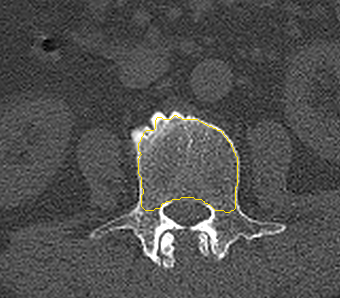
Lumbar CT, transverse slice, with outlines drawn in.
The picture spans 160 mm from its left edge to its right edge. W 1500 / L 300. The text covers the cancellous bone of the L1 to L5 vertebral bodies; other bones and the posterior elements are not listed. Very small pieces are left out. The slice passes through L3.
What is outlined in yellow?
The body of L3. Mean attenuation inside L3: about 150 HU.